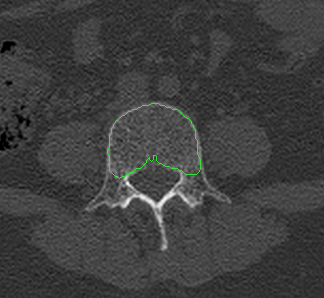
CT of the lumbar spine, axial slice, with outlines drawn in.
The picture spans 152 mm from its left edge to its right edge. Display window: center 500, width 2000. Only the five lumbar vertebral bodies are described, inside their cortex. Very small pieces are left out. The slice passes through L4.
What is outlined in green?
The L4 vertebral body.